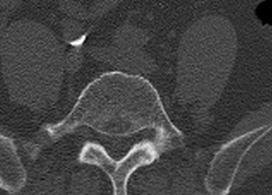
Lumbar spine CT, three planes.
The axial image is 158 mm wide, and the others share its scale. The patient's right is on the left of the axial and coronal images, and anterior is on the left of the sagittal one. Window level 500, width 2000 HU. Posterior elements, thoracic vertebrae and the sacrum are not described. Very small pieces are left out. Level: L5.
Image 1, axial: L5, about 110 HU.
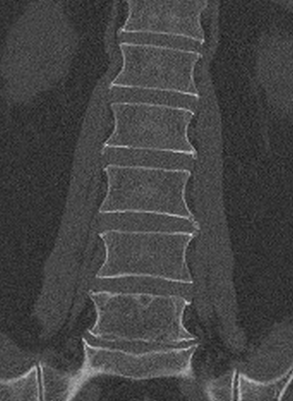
Image 2, coronal: L1, L2, L3, L4 and L5.
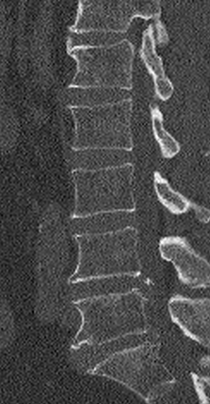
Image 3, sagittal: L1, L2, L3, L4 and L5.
Trabecular attenuation: 100 HU at L1, 100 HU at L2, 90 HU at L3, 90 HU at L4 and 100 HU at L5. Lordosis from the top of L1 to the bottom of L5 measures about 10°. Heights of L3 within the cortex: about 27 mm anterior, 24 mm central, 26 mm posterior. Inside its endplates, L4 is about 26 mm high at the front, 24 mm centrally and 27 mm at the back.